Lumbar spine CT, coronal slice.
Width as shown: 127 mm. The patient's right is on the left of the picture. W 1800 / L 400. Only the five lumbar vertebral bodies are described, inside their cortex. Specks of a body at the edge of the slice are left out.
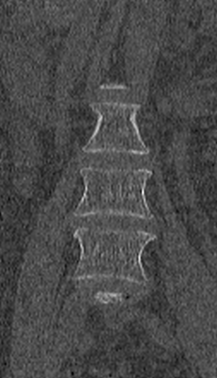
Lumbar vertebral bodies on this slice: L2, L3 and L4.